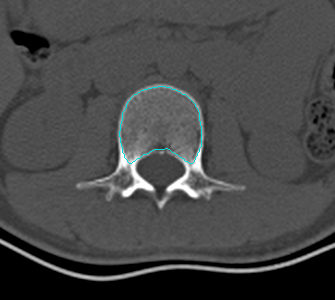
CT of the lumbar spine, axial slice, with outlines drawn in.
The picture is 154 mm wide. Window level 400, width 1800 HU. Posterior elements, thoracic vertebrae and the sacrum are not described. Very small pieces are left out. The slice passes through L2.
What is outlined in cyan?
The L2 body.